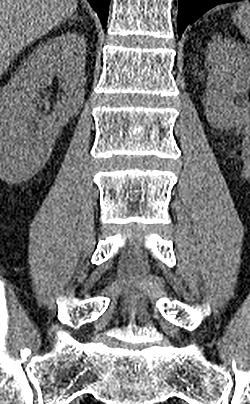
Lumbar CT, coronal slice.
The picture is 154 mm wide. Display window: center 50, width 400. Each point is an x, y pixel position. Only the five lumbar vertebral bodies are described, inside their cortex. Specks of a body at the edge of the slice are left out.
- The slice cuts through L1, L2, L3 and L4.
- The cancellous bone measures about 120 HU at L1, 100 HU at L2 and 130 HU at L3.
Position of the L1 body: (125, 70).
The L2 body is at (133, 131).
Position of the L3 body: (115, 187).
The L4 body appears in 2 pieces: (107, 248); (164, 251).